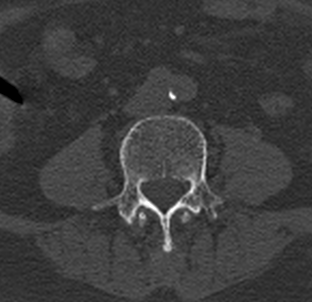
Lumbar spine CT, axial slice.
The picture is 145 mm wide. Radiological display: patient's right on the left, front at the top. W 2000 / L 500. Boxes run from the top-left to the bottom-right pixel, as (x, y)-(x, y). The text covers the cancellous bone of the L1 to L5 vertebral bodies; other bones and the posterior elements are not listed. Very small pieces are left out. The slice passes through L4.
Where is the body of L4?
Box (122, 118)-(204, 184).
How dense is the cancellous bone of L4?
Trabecular attenuation at L4 is about 100 HU.